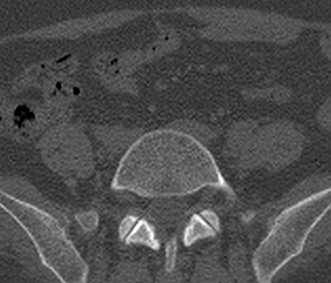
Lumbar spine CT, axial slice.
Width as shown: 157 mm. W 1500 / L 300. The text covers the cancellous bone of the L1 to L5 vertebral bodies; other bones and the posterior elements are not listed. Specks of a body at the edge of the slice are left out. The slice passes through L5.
The L5 vertebral body is shown. Cross-sectional area of the cancellous bone of L5: about 10.4 cm². Mean attenuation inside L5: about 130 HU.